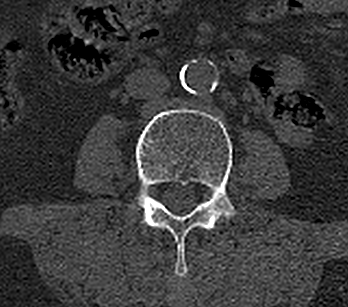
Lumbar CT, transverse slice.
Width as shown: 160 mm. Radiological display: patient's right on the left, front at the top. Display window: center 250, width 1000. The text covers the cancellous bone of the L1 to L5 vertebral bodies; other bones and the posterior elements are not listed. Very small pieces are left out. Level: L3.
- The slice cuts through the L3 vertebral body.
- Here it is about 42 mm across and 34 mm from front to back.